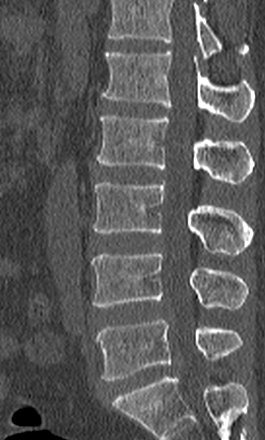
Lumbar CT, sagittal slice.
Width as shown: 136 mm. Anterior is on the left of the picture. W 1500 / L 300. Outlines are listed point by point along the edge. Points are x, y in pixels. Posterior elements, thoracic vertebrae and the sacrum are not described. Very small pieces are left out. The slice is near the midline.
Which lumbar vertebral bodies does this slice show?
L1, L2, L3, L4 and L5.
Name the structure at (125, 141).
The body of L2.
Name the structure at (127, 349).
The body of L5.
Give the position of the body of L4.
Outline (148, 254) (159, 255) (159, 270) (152, 276) (159, 282) (159, 297) (128, 299) (106, 305) (95, 303) (99, 291) (96, 258) (136, 258).
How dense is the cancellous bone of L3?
Trabecular attenuation at L3 is about 180 HU.